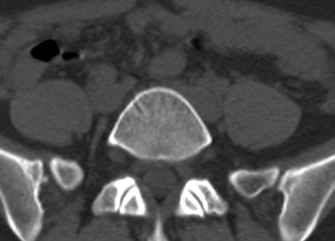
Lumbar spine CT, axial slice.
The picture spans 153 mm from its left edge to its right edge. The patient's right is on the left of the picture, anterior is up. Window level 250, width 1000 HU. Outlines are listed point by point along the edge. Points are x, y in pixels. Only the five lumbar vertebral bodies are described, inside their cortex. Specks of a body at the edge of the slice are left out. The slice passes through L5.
Body of L5: outline 150,91 170,91 186,102 206,130 207,142 192,154 159,157 142,157 120,144 115,139 120,119.
Findings: The slice cuts through the L5 vertebral body. The cancellous bone of L5 covers about 9.3 cm² here.